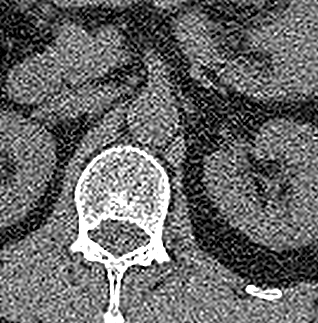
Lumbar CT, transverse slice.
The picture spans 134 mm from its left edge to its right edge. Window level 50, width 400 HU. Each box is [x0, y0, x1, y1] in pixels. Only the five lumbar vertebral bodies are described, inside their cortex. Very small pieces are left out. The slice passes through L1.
Findings: The L1 vertebral body is shown. Here it is about 37 mm across and 36 mm from front to back. Trabecular attenuation at L1 is about 120 HU.
The body of L1 is at box [77, 149, 165, 234].